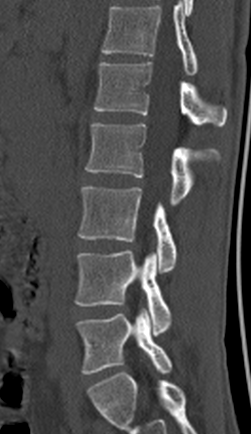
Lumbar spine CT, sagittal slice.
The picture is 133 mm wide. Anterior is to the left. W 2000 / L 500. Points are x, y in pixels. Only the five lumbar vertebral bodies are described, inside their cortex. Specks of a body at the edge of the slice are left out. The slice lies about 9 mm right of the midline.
The L1 body is at (120, 84).
L2 body: (114, 148).
Position of the L3 body: (108, 212).
The L4 body is at (103, 277).
Position of the L5 body: (104, 339).
- Lumbar vertebral bodies on this slice: L1, L2, L3, L4 and L5.
- The cancellous bone measures about 210 HU at L1, 230 HU at L2, 210 HU at L3, 230 HU at L4 and 250 HU at L5.